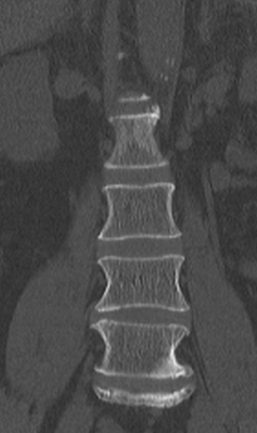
CT of the lumbar spine, coronal slice.
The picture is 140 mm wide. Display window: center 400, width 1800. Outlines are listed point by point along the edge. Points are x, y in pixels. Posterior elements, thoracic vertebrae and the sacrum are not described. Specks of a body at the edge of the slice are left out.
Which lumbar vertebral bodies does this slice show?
L2, L3, L4 and L5.
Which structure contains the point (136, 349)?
The L5 body.
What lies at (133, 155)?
The L2 body.
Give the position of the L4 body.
Outline (168, 256) (182, 256) (176, 282) (186, 309) (148, 304) (99, 309) (110, 286) (102, 259) (157, 260).
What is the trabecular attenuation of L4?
The cancellous bone of L4 measures about 100 HU.